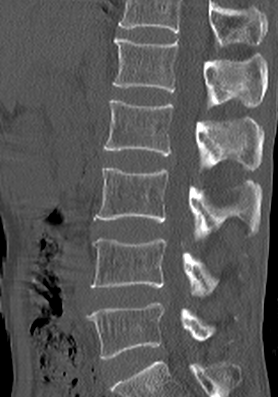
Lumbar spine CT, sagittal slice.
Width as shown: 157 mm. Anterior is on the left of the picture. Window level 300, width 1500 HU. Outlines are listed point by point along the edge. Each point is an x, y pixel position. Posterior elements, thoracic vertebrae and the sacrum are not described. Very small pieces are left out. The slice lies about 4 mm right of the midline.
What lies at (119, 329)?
The L5 body.
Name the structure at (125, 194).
The L3 body.
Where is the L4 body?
Outline 102,240 127,245 163,241 163,252 158,262 161,283 130,282 97,287 95,284 100,250 96,243.
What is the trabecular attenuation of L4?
The cancellous bone of L4 measures about 70 HU.